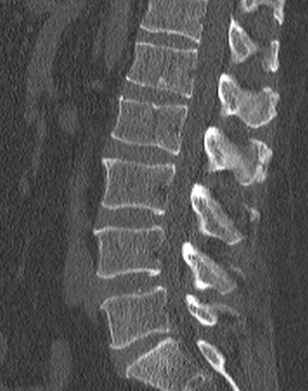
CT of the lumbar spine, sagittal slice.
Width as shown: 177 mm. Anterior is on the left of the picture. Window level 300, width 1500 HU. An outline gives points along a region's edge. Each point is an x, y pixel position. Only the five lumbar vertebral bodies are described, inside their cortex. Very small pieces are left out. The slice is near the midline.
Lumbar vertebral bodies on this slice: L1, L2, L3, L4 and L5. The cancellous bone measures about 150 HU at L1, 130 HU at L2, 130 HU at L3, 120 HU at L4 and 140 HU at L5. Lordosis from the top of L1 to the bottom of L5 measures about 25°.
Position of the L1 body: outline 139,43 154,48 195,51 193,68 186,71 186,75 191,78 190,96 170,88 154,88 130,80 128,77 138,58.
The L2 body is at outline 123,99 155,107 183,105 186,115 179,129 178,151 114,139.
L3 body: outline 107,160 143,166 172,166 173,174 168,185 156,189 166,197 164,209 161,211 140,206 106,208 104,200 109,178.
Position of the L4 body: outline 106,229 160,229 159,245 149,250 158,261 157,270 138,269 100,277 100,231.
Position of the L5 body: outline 157,289 165,292 158,312 164,317 167,331 147,333 133,338 123,347 113,347 111,321 104,308 106,301 119,296 144,295.